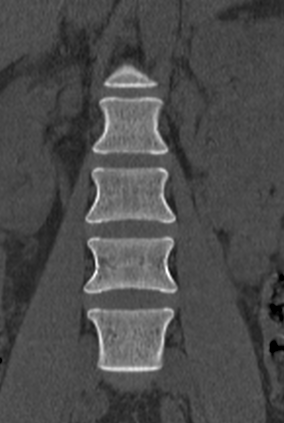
Lumbar CT, coronal slice.
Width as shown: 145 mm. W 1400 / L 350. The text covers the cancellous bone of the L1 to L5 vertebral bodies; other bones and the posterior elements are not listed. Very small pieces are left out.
- The slice cuts through L1, L2, L3, L4 and L5.
- The cancellous bone measures about 260 HU at L2, 240 HU at L3, 260 HU at L4 and 260 HU at L5.